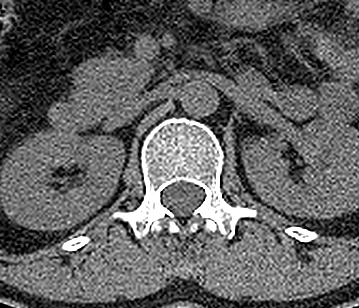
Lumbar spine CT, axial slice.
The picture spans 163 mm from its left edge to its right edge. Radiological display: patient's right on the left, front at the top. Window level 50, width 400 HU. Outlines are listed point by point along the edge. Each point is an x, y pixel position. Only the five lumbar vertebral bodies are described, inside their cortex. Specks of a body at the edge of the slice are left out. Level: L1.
The L1 vertebral body is shown. It measures about 34 mm across and 31 mm from front to back on this slice.
The L1 vertebral body is at outline (168, 122) (190, 122) (213, 137) (219, 148) (217, 188) (187, 178) (170, 180) (157, 191) (149, 188) (144, 150) (151, 134).